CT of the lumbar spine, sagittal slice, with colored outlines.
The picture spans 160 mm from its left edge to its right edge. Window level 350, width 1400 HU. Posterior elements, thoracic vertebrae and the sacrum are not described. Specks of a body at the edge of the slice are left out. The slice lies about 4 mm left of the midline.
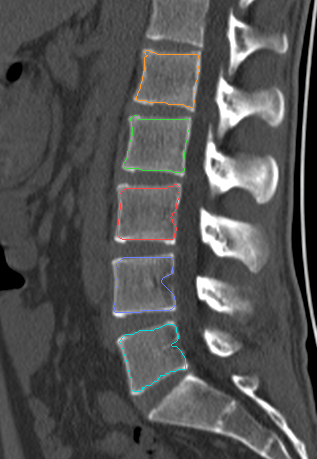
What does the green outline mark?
The L2 vertebral body. The cancellous bone of L2 measures about 210 HU.
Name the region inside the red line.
The L3 vertebral body.
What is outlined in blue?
The L4 vertebral body.
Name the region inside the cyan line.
The cancellous bone of the L5 vertebral body. Mean attenuation inside L5: about 200 HU.
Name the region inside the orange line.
The L1 vertebral body.